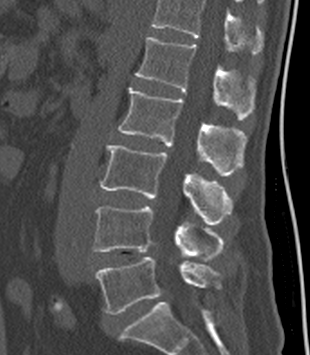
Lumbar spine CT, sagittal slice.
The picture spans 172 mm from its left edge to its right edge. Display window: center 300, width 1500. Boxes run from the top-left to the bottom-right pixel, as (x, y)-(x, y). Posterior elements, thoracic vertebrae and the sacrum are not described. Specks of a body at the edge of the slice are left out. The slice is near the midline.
The slice shows the L1, L2, L3, L4 and L5 vertebral bodies. The cancellous bone measures about 100 HU at L1, 110 HU at L2, 80 HU at L3, 90 HU at L4 and 90 HU at L5. Heights of L1 within the cortex: about 22 mm anterior, 20 mm central, 23 mm posterior.
{"body of L1": "box (139, 39)-(194, 87)", "body of L2": "box (120, 93)-(180, 142)", "body of L3": "box (104, 147)-(164, 194)", "body of L4": "box (95, 207)-(151, 250)", "body of L5": "box (99, 261)-(156, 313)"}